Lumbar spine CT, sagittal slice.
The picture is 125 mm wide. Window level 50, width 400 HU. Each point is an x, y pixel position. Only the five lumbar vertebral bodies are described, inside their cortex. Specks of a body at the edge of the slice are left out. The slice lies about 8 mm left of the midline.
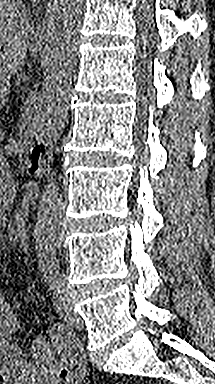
Position of the L1 body: (103, 67).
L2 body: (97, 126).
The L3 body is at (93, 191).
Position of the L4 body: (93, 255).
L5 body: (107, 316).
- The slice shows the L1, L2, L3, L4 and L5 vertebral bodies.